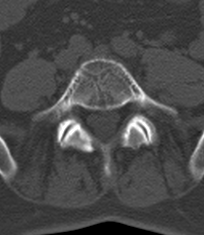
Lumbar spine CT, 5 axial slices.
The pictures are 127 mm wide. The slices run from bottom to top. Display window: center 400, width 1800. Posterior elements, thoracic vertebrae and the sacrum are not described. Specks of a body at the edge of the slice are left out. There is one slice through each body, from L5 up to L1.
Image 1, axial: L5, about 150 HU.
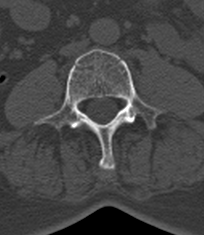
Image 2, axial: L4, about 130 HU.
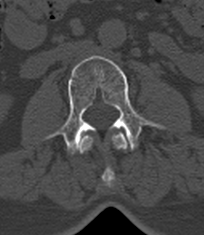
Image 3, axial: L3, about 140 HU.
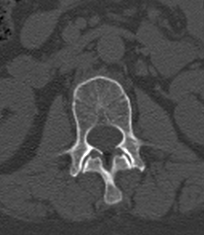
Image 4, axial: L2, about 130 HU.
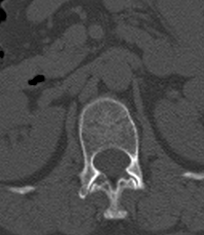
Image 5, axial: L1, about 140 HU.
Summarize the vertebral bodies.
Trabecular attenuation: 130 HU at L1, 130 HU at L2, 120 HU at L3, 120 HU at L4 and 130 HU at L5.